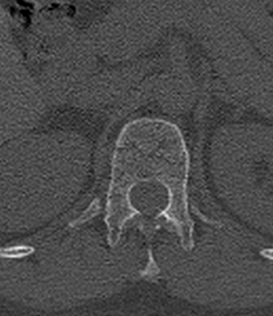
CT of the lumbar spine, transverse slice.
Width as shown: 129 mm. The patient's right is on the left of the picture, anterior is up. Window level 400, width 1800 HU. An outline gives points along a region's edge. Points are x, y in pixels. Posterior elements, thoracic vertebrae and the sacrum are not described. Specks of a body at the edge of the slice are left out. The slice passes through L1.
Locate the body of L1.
Outline 135,122 164,122 179,133 188,157 181,192 173,195 167,184 152,177 139,179 122,197 111,191 122,133.
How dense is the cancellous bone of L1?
Trabecular attenuation at L1 is about 100 HU.